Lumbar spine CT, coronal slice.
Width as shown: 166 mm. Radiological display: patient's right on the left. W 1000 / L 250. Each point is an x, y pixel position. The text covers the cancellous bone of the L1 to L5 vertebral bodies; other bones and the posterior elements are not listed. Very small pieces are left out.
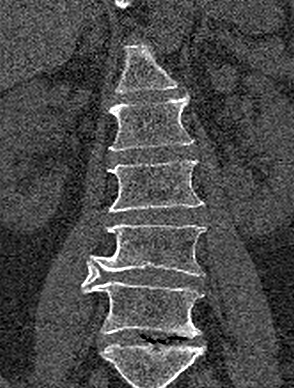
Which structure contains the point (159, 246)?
The L4 vertebral body.
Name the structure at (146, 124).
The L2 vertebral body.
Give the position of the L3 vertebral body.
(162, 185).
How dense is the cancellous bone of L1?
Mean attenuation inside L1: about 120 HU.